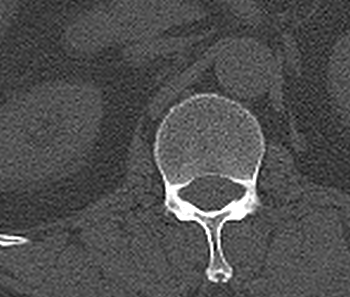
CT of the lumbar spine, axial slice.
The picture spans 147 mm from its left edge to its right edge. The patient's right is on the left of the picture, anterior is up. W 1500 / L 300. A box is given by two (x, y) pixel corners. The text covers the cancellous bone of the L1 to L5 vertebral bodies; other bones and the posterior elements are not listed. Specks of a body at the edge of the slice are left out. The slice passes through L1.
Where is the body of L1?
Box (158, 97)-(262, 185).
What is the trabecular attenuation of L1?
The cancellous bone of L1 measures about 140 HU.